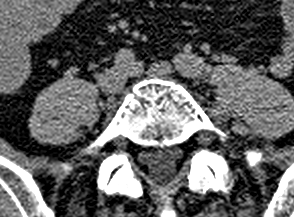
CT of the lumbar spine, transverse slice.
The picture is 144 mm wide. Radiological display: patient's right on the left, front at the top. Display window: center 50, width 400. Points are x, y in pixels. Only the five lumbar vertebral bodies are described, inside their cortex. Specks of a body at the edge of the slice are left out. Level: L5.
The L5 vertebral body is shown. Cross-sectional area of the cancellous bone of L5: about 8.8 cm².
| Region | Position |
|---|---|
| L5 body | (155, 113) |